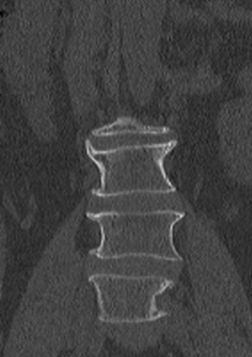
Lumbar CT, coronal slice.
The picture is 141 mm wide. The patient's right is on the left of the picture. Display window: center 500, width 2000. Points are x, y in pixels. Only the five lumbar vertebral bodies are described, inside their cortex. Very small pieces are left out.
- The slice cuts through L2, L3, L4 and L5.
The L2 body is at (118, 127).
The L3 body is at (132, 169).
L4 body: (125, 233).
L5 body: (123, 297).